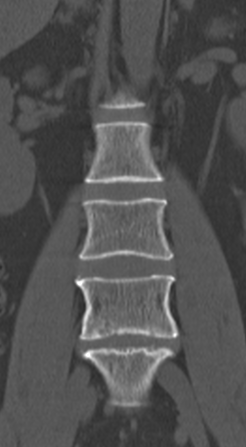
CT of the lumbar spine, coronal slice.
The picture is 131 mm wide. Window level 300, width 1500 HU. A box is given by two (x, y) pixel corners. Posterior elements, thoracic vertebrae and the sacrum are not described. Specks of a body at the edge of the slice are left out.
Position of the L2 vertebral body: box (89, 123)-(159, 182).
Position of the L3 vertebral body: box (82, 200)-(170, 259).
The L4 vertebral body is at box (82, 277)-(175, 339).
L5 vertebral body: box (89, 349)-(167, 394).
- The slice cuts through L2, L3, L4 and L5.